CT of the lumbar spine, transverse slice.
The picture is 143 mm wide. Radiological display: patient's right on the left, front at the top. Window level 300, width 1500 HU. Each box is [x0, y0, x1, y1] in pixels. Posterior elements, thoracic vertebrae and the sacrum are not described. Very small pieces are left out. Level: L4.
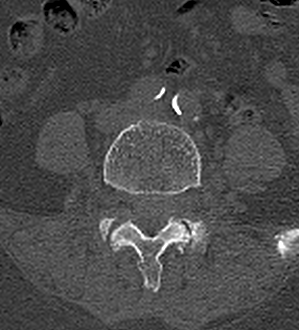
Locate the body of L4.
Box [106, 123, 198, 192].
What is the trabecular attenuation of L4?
Mean attenuation inside L4: about 80 HU.